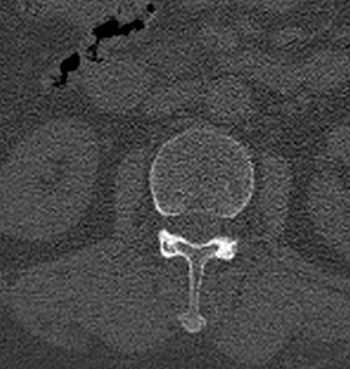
CT of the lumbar spine, transverse slice.
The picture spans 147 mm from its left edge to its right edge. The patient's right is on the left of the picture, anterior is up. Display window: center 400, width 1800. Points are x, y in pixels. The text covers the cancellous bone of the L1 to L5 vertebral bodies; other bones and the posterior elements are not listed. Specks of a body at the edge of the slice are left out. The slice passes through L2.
- The L2 vertebral body is shown.
- Cross-sectional area of the cancellous bone of L2: about 11.8 cm².
- Trabecular attenuation at L2 is about 80 HU.
The L2 body is at (202, 169).